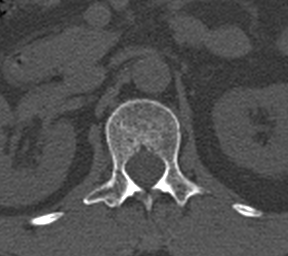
Lumbar spine CT, axial slice.
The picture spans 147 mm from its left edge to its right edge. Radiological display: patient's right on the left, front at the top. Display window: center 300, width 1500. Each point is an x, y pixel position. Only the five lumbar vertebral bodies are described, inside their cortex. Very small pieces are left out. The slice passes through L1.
The L1 vertebral body is shown. Cross-sectional area of the cancellous bone of L1: about 8.1 cm². The cancellous bone of L1 measures about 180 HU.
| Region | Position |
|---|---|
| L1 body | (136, 123) |